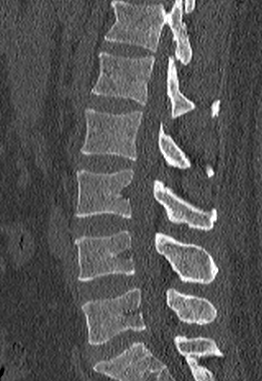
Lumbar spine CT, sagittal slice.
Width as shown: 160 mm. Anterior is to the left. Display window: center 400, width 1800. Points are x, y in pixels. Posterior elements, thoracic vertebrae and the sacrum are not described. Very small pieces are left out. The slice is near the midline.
The body of L1 is at (122, 77).
The body of L2 is at (107, 134).
Body of L3: (98, 193).
Position of the body of L4: (98, 256).
The body of L5 is at (107, 317).
The slice shows the L1, L2, L3, L4 and L5 vertebral bodies.